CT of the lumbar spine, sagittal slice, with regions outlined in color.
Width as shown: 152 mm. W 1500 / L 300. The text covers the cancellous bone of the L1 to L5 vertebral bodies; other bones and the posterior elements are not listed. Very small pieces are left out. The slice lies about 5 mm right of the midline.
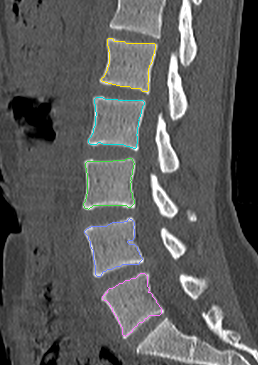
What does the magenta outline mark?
The cancellous bone of the L5 vertebral body. The cancellous bone of L5 measures about 310 HU.
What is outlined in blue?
The cancellous bone of the L4 vertebral body.
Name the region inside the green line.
The cancellous bone of the L3 vertebral body. Trabecular attenuation at L3 is about 300 HU.
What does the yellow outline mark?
The cancellous bone of the L1 vertebral body. Mean attenuation inside L1: about 290 HU.
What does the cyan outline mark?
The cancellous bone of the L2 vertebral body.